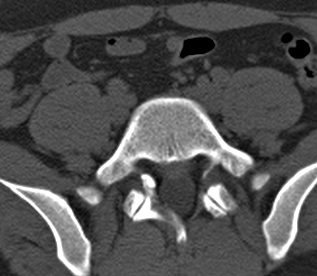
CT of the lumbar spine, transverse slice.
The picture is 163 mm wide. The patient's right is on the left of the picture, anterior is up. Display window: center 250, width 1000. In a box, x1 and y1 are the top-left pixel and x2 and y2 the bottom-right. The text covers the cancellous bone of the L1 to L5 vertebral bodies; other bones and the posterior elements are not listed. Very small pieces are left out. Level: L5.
Body of L5: box x1=124 y1=101 x2=219 y2=159.
Findings: The slice cuts through the L5 vertebral body. Here it is about 49 mm across and 30 mm from front to back. Mean attenuation inside L5: about 270 HU.